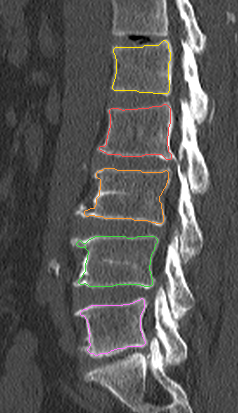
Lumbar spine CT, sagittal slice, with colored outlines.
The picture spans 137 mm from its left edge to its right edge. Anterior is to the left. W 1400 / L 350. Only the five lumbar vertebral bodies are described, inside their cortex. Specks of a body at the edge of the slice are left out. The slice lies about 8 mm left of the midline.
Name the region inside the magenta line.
The body of L5.
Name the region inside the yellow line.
The body of L1. Trabecular attenuation at L1 is about 150 HU.
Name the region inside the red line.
The cancellous bone of the body of L2.
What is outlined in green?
The cancellous bone of the body of L4. Trabecular attenuation at L4 is about 140 HU.
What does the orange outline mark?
The cancellous bone of the body of L3.